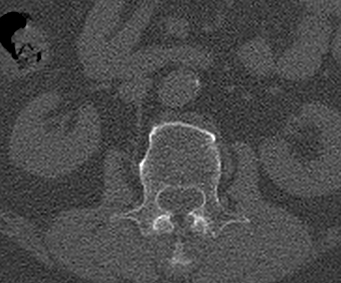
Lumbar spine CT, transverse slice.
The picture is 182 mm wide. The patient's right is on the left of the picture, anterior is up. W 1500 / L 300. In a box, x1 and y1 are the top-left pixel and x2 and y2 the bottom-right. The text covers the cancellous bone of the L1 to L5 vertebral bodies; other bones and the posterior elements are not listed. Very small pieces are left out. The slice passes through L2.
The slice cuts through the L2 vertebral body. Cross-sectional area of the cancellous bone of L2: about 12.0 cm².
L2 body: box x1=143 y1=126 x2=219 y2=200.